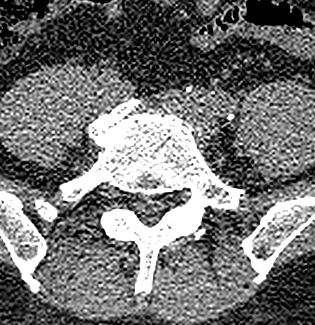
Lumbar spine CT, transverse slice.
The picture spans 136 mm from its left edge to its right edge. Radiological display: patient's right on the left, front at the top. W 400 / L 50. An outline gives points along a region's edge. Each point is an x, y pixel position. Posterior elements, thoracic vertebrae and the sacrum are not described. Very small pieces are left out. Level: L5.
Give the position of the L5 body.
Outline (134, 120) (175, 120) (189, 134) (210, 182) (127, 189) (95, 178) (94, 169) (106, 155) (101, 132) (110, 126) (115, 132).
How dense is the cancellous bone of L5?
The cancellous bone of L5 measures about 240 HU.